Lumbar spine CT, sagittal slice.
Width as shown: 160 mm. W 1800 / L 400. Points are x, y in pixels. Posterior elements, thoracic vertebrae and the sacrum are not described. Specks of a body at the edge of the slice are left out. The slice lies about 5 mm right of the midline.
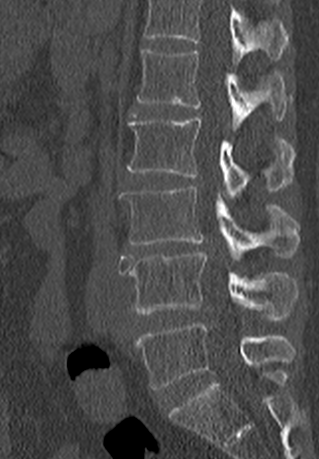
Lumbar vertebral bodies on this slice: L1, L2, L3, L4 and L5. The cancellous bone measures about 70 HU at L1, 70 HU at L2, 80 HU at L3, 90 HU at L4 and 80 HU at L5.
Position of the L1 body: (168, 77).
L2 body: (164, 146).
L3 body: (158, 216).
L4 body: (162, 282).
The L5 body is at (169, 355).